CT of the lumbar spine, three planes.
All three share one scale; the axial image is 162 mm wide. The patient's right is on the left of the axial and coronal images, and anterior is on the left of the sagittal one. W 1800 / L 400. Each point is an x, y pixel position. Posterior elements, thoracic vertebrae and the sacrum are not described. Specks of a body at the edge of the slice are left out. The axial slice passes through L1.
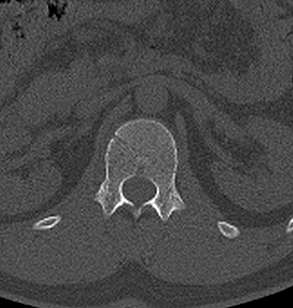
Image 1, axial: L1 body at (146, 148).
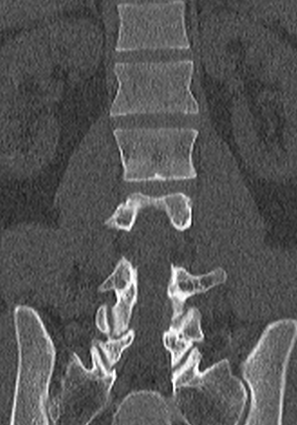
Image 2, coronal: L1 body at (145, 87); L2 body at (160, 152); L3 body at (176, 203).
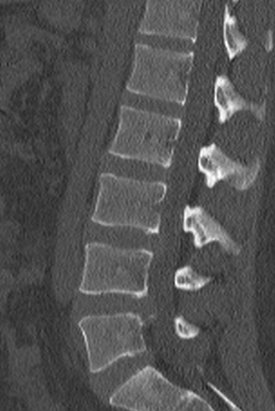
Image 3, sagittal: L1 body at (159, 73); L2 body at (142, 136); L3 body at (122, 204); L4 body at (108, 270); L5 body at (108, 337).
- The cancellous bone measures about 190 HU at L1, 190 HU at L2, 180 HU at L3, 180 HU at L4 and 210 HU at L5.
- Lordosis from the top of L1 to the bottom of L5 measures about 30°.
- Inside its endplates, L2 is about 28 mm high at the front, 26 mm centrally and 27 mm at the back.
- Heights of L3 within the cortex: about 26 mm anterior, 26 mm central, 26 mm posterior.